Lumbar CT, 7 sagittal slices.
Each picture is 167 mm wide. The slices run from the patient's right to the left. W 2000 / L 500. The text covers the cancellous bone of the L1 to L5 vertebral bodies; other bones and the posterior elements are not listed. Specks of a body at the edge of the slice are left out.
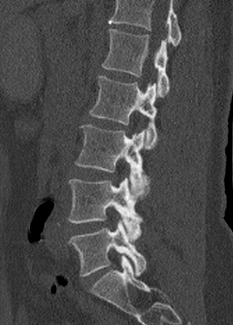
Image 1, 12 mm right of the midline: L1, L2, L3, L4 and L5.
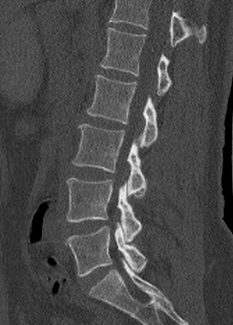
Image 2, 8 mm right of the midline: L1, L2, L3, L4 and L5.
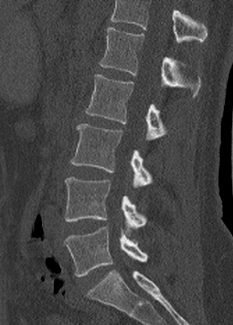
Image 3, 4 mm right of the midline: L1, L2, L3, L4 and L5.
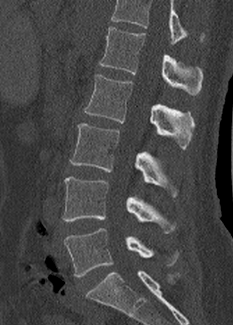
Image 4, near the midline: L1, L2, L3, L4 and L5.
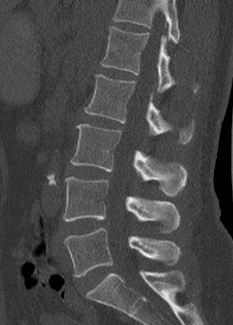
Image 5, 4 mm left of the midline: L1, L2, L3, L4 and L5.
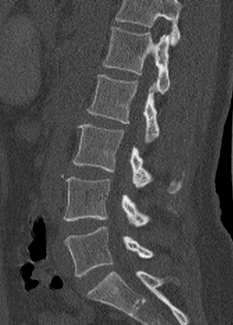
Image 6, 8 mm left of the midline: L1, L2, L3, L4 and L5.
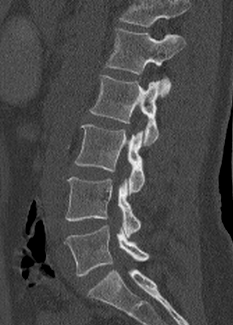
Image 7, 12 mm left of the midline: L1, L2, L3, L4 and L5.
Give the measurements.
- The cancellous bone measures about 170 HU at L1, 190 HU at L2, 180 HU at L3, 180 HU at L4 and 190 HU at L5.
- The angle between the upper endplate of L1 and the lower endplate of L5 is about 35°.
- Inside its endplates, L5 is about 29 mm high at the front, 21 mm centrally and 25 mm at the back.
- Heights of L4 within the cortex: about 30 mm anterior, 24 mm central, 25 mm posterior.